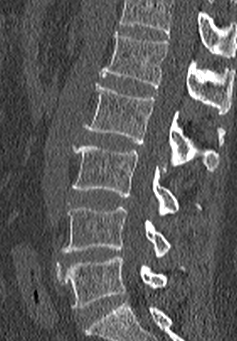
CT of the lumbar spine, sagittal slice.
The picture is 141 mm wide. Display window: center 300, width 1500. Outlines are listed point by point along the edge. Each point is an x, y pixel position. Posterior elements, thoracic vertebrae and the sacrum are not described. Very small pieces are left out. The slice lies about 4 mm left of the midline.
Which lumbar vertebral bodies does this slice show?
L1, L2, L3, L4 and L5.
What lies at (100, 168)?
The L3 vertebral body.
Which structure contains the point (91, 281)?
The L5 vertebral body.
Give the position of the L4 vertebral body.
Outline 80,209 89,212 122,210 125,213 120,227 119,248 98,244 87,246 80,251 68,251 72,245 73,221 70,211.
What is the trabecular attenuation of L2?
The cancellous bone of L2 measures about 140 HU.